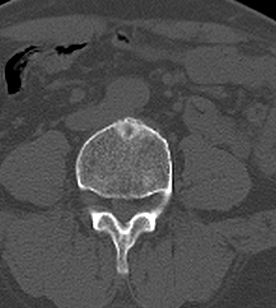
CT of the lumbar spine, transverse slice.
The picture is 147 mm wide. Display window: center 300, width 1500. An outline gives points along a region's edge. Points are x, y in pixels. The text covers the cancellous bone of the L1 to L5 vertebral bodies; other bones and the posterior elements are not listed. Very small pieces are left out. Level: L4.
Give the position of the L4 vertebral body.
Outline (117, 124) (129, 138) (143, 128) (166, 144) (168, 189) (140, 196) (104, 195) (80, 183) (78, 163) (84, 147).
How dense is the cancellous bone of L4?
The cancellous bone of L4 measures about 150 HU.